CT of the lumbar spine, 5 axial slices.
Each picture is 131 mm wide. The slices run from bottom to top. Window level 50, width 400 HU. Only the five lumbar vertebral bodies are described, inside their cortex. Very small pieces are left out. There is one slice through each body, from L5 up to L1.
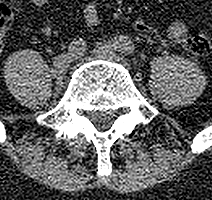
Image 1, axial: L5, about 170 HU.
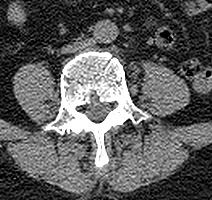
Image 2, axial: L4, about 150 HU.
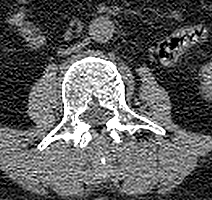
Image 3, axial: L3, about 140 HU.
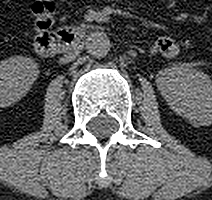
Image 4, axial: L2, about 160 HU.
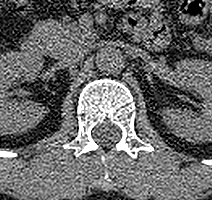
Image 5, axial: L1, about 170 HU.
Summary: The cancellous bone measures about 150 HU at L1, 140 HU at L2, 140 HU at L3, 130 HU at L4 and 150 HU at L5.